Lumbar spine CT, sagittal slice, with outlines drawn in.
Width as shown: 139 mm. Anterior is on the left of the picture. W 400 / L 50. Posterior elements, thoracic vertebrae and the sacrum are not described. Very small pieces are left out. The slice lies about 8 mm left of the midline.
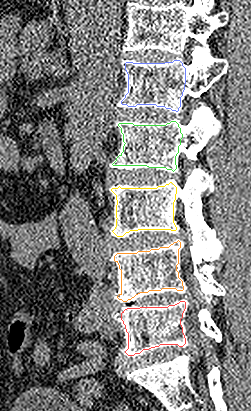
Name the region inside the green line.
The body of L2. Mean attenuation inside L2: about 110 HU.
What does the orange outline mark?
The body of L4. Mean attenuation inside L4: about 120 HU.
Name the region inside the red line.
The cancellous bone of the body of L5. The cancellous bone of L5 measures about 120 HU.
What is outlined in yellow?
The cancellous bone of the body of L3.
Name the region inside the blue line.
The body of L1. Mean attenuation inside L1: about 100 HU.